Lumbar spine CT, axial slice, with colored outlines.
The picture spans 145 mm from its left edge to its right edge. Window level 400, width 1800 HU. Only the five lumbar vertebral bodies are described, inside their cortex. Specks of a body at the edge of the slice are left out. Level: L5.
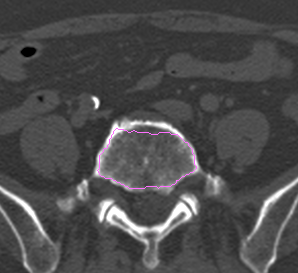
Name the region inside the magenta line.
The L5 body. The cancellous bone of L5 measures about 130 HU.